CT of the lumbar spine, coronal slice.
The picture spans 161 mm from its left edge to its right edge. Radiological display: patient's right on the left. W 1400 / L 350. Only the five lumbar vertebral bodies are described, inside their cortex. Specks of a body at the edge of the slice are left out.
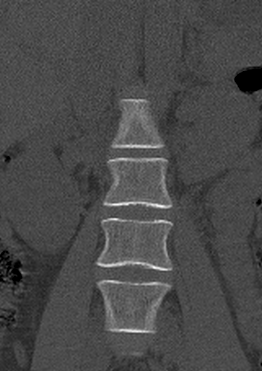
The slice cuts through L2, L3, L4 and L5. The cancellous bone measures about 170 HU at L2, 150 HU at L3, 150 HU at L4 and 150 HU at L5.